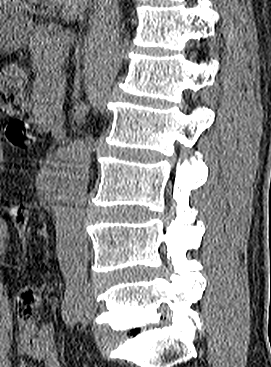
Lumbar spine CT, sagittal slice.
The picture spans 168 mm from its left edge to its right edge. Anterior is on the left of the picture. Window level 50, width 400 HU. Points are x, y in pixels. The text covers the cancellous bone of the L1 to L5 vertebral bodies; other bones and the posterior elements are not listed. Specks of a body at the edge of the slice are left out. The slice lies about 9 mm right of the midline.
Findings: Lumbar vertebral bodies on this slice: L1, L2, L3, L4 and L5. The cancellous bone measures about 180 HU at L1, 160 HU at L2, 140 HU at L3, 130 HU at L4 and 220 HU at L5.
Position of the L1 body: (163, 77).
Position of the L2 body: (134, 127).
The L3 body is at (122, 183).
L4 body: (116, 245).
L5 body: (141, 299).